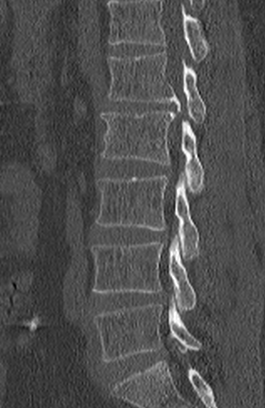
Lumbar spine CT, sagittal slice.
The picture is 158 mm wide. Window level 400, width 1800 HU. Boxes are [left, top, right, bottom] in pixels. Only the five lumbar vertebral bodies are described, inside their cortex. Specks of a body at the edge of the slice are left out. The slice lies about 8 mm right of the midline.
The slice cuts through L1, L2, L3, L4 and L5. The cancellous bone measures about 110 HU at L1, 100 HU at L2, 90 HU at L3, 80 HU at L4 and 100 HU at L5.
{"L1 body": "box [109, 53, 172, 102]", "L2 body": "box [103, 112, 171, 164]", "L3 body": "box [98, 177, 166, 229]", "L4 body": "box [94, 243, 161, 293]", "L5 body": "box [96, 304, 161, 360]"}